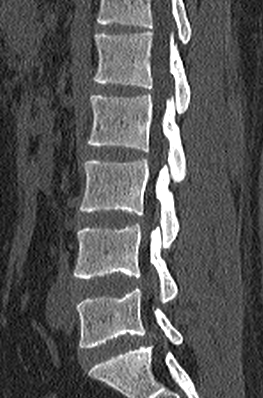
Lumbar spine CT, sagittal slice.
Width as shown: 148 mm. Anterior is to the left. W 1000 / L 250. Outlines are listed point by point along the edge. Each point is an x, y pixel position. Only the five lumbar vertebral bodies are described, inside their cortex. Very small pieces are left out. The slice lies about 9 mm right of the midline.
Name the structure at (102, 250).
The body of L4.
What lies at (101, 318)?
The body of L5.
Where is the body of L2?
Outline 95,95 123,99 149,96 146,150 91,143 96,126.
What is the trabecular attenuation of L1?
Mean attenuation inside L1: about 260 HU.